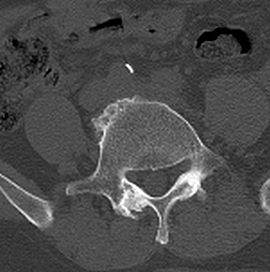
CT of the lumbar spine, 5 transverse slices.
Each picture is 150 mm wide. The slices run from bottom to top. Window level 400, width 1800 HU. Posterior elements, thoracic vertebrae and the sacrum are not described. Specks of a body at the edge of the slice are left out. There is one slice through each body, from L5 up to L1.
Image 1, axial: L5, about 170 HU.
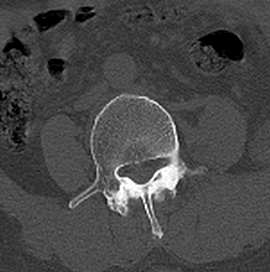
Image 2, axial: L4, about 150 HU.
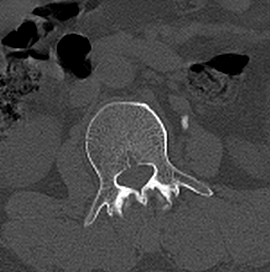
Image 3, axial: L3, about 140 HU.
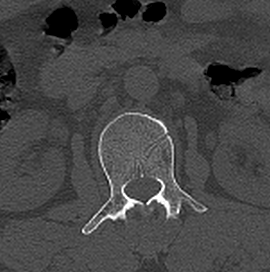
Image 4, axial: L2, about 160 HU.
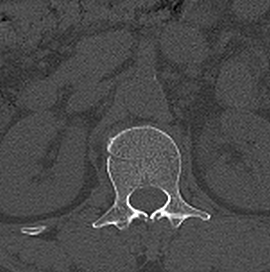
Image 5, axial: L1, about 160 HU.
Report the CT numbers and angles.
Trabecular attenuation: 170 HU at L1, 160 HU at L2, 150 HU at L3, 140 HU at L4 and 170 HU at L5.